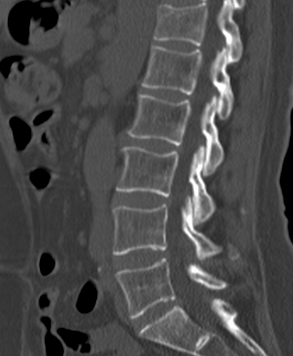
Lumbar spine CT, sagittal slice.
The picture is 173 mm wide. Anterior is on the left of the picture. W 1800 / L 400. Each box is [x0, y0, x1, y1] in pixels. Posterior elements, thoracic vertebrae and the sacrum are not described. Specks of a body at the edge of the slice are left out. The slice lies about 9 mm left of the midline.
The slice cuts through L1, L2, L3, L4 and L5. The cancellous bone measures about 90 HU at L1, 60 HU at L2, 70 HU at L3, 100 HU at L4 and 120 HU at L5.
Body of L1: box [145, 48, 198, 91].
The body of L2 is at box [132, 97, 188, 142].
The body of L3 is at box [118, 148, 176, 194].
Position of the body of L4: box [115, 208, 166, 252].
The body of L5 is at box [118, 262, 172, 316].